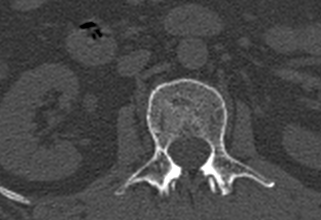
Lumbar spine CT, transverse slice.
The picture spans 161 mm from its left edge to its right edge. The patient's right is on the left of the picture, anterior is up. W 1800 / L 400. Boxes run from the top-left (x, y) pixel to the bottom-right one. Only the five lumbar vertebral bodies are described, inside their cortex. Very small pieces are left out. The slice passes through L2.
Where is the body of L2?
Box (149, 81) to (225, 147).
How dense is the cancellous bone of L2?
The cancellous bone of L2 measures about 180 HU.